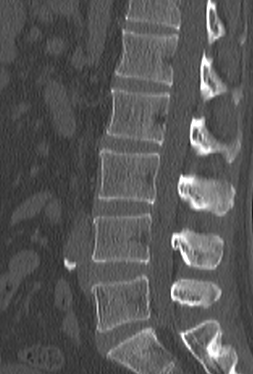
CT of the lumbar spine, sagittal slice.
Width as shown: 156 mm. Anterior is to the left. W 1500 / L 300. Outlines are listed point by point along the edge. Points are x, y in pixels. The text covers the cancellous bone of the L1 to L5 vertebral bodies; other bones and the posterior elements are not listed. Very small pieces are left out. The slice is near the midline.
Lumbar vertebral bodies on this slice: L1, L2, L3, L4 and L5. The cancellous bone measures about 130 HU at L1, 150 HU at L2, 130 HU at L3, 120 HU at L4 and 140 HU at L5.
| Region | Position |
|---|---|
| body of L1 | outline 125,32 150,34 152,37 176,37 173,56 162,60 171,67 171,82 146,81 141,77 120,75 121,63 124,60 |
| body of L2 | outline 114,90 135,95 168,95 166,110 159,112 154,120 155,124 163,124 161,141 108,133 113,123 |
| body of L3 | outline 104,150 109,152 158,154 155,173 135,176 155,184 153,203 148,200 99,198 102,186 |
| body of L4 | outline 102,216 105,218 148,216 148,228 130,241 139,246 147,246 147,260 96,262 93,259 97,249 98,236 95,219 |
| body of L5 | outline 141,277 147,281 147,294 134,303 147,306 147,320 123,320 100,330 97,293 93,287 |